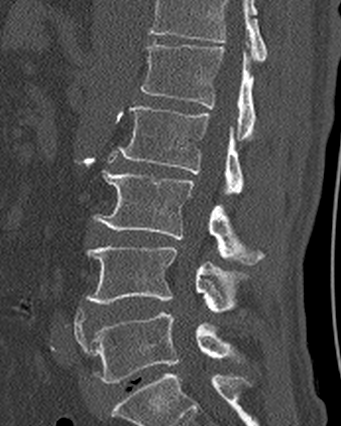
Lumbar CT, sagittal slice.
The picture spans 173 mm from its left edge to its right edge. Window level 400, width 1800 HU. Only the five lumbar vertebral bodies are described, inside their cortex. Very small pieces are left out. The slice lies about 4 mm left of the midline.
Findings: The slice cuts through L1, L2, L3, L4 and L5. Heights of L1 within the cortex: about 25 mm anterior, 25 mm central, 29 mm posterior.